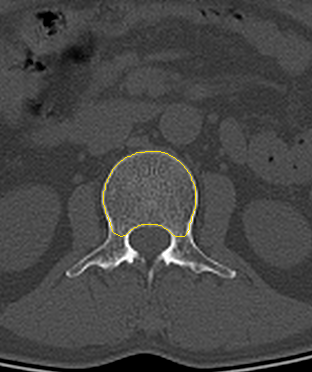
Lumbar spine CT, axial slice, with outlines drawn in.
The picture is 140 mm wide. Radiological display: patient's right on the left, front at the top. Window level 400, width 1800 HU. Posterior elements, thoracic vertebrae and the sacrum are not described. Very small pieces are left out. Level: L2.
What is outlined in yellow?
The L2 body.